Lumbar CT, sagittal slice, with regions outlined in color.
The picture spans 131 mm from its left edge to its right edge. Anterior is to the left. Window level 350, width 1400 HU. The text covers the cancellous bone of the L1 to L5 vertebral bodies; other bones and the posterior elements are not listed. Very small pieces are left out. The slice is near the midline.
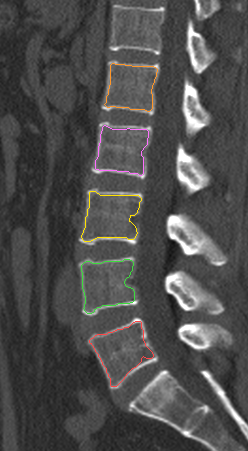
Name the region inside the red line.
The body of L5. Mean attenuation inside L5: about 140 HU.
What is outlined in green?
The body of L4.
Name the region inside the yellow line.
The cancellous bone of the body of L3. Trabecular attenuation at L3 is about 150 HU.
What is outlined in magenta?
The cancellous bone of the body of L2. Mean attenuation inside L2: about 160 HU.
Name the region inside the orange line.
The body of L1. Trabecular attenuation at L1 is about 160 HU.